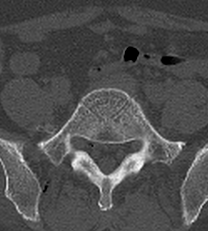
Lumbar spine CT, 5 transverse slices.
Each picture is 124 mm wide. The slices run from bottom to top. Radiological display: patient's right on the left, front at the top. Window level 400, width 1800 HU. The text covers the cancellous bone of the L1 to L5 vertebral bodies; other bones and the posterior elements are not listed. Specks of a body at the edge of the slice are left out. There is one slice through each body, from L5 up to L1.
Image 1, axial: L5, about 220 HU.
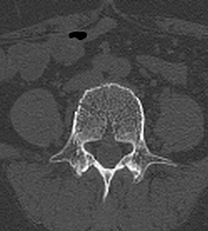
Image 2, axial: L4, about 150 HU.
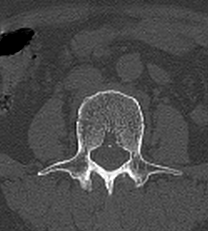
Image 3, axial: L3, about 150 HU.
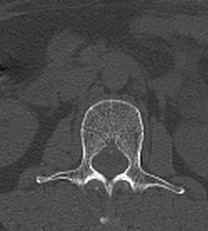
Image 4, axial: L2, about 170 HU.
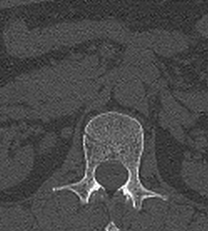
Image 5, axial: L1, about 180 HU.
The cancellous bone measures about 180 HU at L1, 180 HU at L2, 160 HU at L3, 160 HU at L4 and 200 HU at L5.